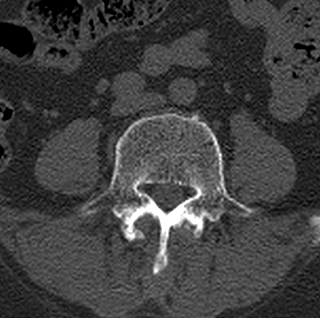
Lumbar spine CT, transverse slice.
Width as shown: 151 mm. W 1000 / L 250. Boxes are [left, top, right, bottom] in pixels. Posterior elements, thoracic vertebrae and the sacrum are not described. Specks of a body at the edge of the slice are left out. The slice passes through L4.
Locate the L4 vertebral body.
Box [116, 116, 222, 193].
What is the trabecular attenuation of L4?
Mean attenuation inside L4: about 90 HU.